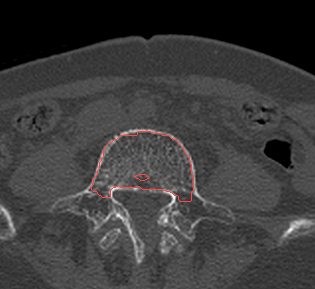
Lumbar CT, transverse slice, with colored outlines.
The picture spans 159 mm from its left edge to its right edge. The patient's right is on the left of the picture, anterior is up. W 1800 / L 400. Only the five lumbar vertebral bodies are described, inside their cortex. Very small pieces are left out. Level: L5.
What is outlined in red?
The L5 vertebral body. Mean attenuation inside L5: about 100 HU.